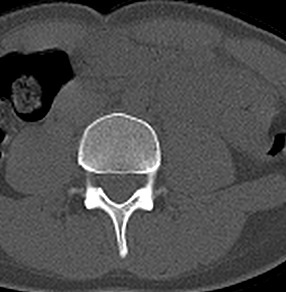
CT of the lumbar spine, axial slice.
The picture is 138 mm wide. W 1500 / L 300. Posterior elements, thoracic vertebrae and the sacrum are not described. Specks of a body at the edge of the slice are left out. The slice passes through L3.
- The slice cuts through the L3 vertebral body.
- Cross-sectional area of the cancellous bone of L3: about 8.2 cm².
- The cancellous bone of L3 measures about 310 HU.